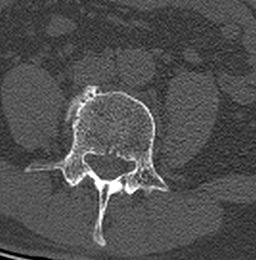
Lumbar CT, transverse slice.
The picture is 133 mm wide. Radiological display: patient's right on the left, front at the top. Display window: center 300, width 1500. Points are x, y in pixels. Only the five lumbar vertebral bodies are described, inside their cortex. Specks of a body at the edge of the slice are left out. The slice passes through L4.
{"L4 body": "(113, 122)"}
The slice cuts through the L4 vertebral body. Here it is about 41 mm across and 39 mm from front to back. Trabecular attenuation at L4 is about 100 HU.